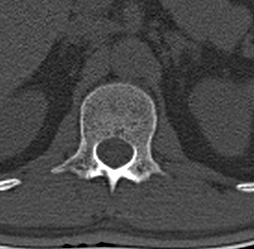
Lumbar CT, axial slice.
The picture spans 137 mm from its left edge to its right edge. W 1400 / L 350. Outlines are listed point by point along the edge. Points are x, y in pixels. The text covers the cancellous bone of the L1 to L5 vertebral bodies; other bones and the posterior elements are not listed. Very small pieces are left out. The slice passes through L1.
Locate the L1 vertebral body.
Outline 110,86 136,88 150,100 154,123 147,149 137,150 116,134 85,146 85,103 96,90.
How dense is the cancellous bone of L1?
The cancellous bone of L1 measures about 190 HU.